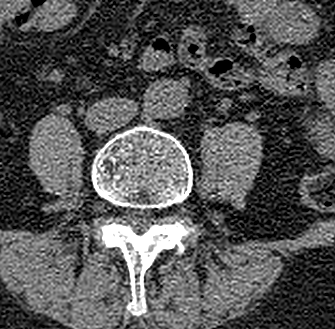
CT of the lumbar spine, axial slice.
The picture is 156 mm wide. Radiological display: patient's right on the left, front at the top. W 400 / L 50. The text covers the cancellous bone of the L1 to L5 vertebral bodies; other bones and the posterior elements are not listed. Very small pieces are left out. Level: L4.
The slice cuts through the L4 vertebral body. Here it is about 44 mm across and 35 mm from front to back. The cancellous bone of L4 measures about 80 HU.